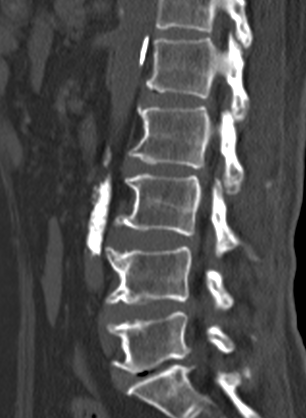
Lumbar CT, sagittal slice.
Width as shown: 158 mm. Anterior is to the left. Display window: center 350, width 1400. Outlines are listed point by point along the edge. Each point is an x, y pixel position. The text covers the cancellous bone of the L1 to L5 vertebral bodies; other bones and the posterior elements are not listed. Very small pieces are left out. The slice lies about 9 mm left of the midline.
The slice cuts through L1, L2, L3, L4 and L5.
{"body of L1": "outline 159,40 175,43 206,40 210,44 211,68 204,96 163,91 151,86 157,70 156,44", "body of L2": "outline 148,110 203,110 205,138 199,166 153,162 134,154 148,135", "body of L3": "outline 141,177 195,180 197,196 190,232 179,228 140,229 128,222 128,218 137,218 142,211 141,191 131,182", "body of L4": "outline 183,250 189,255 184,298 168,296 127,301 116,297 121,289 128,293 131,291 125,272 115,264 116,259 133,253 176,253", "body of L5": "outline 176,315 183,315 184,318 181,331 185,351 183,355 164,358 136,371 128,369 127,364 133,360 134,346 128,337 120,334 119,328 126,324 138,325 150,320 169,319"}